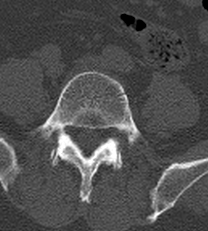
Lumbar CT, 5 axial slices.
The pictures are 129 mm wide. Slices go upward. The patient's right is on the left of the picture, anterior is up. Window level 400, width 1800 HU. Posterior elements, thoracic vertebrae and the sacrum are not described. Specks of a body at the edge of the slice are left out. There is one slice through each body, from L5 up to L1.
Image 1, axial: L5, about 160 HU.
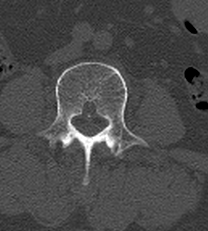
Image 2, axial: L4, about 140 HU.
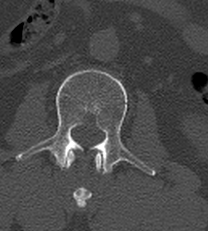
Image 3, axial: L3, about 120 HU.
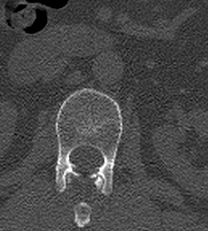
Image 4, axial: L2, about 140 HU.
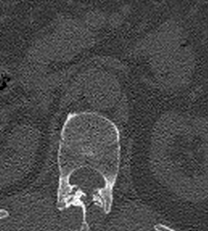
Image 5, axial: L1, about 140 HU.
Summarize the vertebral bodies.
Summary: Trabecular attenuation: 140 HU at L1, 130 HU at L2, 120 HU at L3, 120 HU at L4 and 150 HU at L5.